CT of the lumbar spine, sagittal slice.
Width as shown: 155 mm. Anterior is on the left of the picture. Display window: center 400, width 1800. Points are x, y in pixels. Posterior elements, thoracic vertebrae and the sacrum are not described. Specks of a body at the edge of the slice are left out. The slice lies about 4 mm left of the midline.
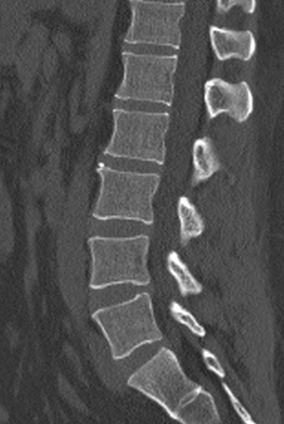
- The slice shows the L1, L2, L3, L4 and L5 vertebral bodies.
- Trabecular attenuation: 190 HU at L1, 200 HU at L2, 190 HU at L3, 180 HU at L4 and 210 HU at L5.
- Inside its endplates, L1 is about 24 mm high at the front, 22 mm centrally and 24 mm at the back.
The L1 body is at (146, 78).
L2 body: (136, 135).
The L3 body is at (123, 194).
Position of the L4 body: (114, 260).
The L5 body is at (126, 325).